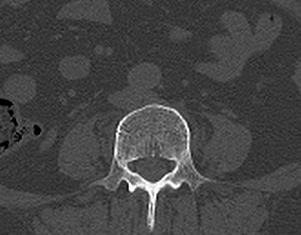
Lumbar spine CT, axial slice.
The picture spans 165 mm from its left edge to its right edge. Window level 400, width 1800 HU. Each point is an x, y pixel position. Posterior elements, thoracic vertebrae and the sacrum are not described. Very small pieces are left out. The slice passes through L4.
The body of L4 is at (154, 128).
The slice cuts through the L4 vertebral body. The cancellous bone of L4 covers about 9.1 cm² here. Mean attenuation inside L4: about 180 HU.